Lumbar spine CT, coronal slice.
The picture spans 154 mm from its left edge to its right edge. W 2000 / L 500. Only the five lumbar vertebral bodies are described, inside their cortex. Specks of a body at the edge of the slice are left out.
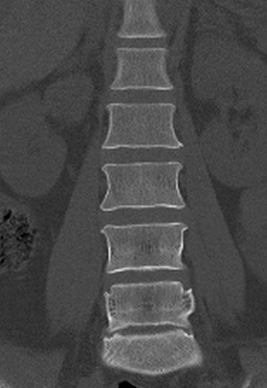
The slice shows the L1, L2, L3, L4 and L5 vertebral bodies. Trabecular attenuation: 220 HU at L1, 210 HU at L2, 240 HU at L3, 240 HU at L4 and 260 HU at L5.